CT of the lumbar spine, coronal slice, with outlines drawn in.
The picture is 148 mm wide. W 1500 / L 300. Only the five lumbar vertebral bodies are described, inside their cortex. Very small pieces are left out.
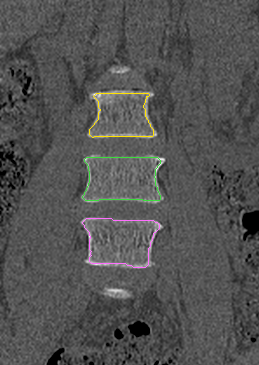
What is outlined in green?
The body of L3.
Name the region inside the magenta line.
The cancellous bone of the body of L4. Trabecular attenuation at L4 is about 150 HU.
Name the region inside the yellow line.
The body of L2.